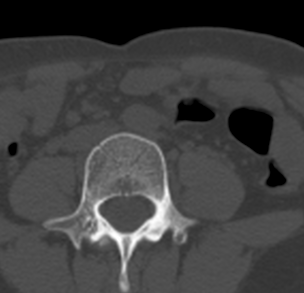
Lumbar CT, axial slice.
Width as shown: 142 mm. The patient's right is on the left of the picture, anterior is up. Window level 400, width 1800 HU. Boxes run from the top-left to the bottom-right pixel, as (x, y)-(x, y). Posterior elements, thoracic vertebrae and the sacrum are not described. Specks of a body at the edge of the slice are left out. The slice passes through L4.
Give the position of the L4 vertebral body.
Box (87, 134)-(165, 201).
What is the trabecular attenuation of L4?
Trabecular attenuation at L4 is about 220 HU.